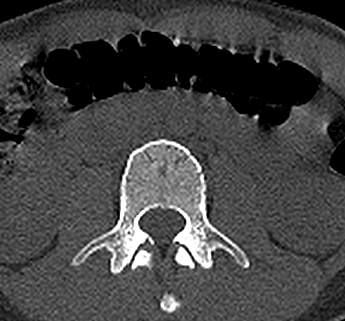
CT of the lumbar spine, axial slice.
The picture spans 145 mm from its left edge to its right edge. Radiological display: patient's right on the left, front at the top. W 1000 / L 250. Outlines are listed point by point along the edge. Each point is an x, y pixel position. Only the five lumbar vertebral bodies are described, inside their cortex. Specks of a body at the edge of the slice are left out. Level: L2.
Findings: The L2 vertebral body is shown. It measures about 34 mm across and 35 mm from front to back on this slice.
L2 body: outline 161,141 184,149 200,166 201,225 176,207 153,205 136,219 122,213 122,182 132,157.